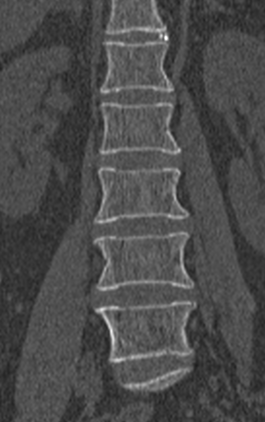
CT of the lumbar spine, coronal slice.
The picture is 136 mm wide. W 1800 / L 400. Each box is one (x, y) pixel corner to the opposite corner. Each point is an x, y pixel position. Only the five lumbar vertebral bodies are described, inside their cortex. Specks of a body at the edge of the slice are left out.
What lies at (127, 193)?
The L3 vertebral body.
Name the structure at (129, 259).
The L4 vertebral body.
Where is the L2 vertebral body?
Box (102, 104) to (176, 153).
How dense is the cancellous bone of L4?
The cancellous bone of L4 measures about 120 HU.